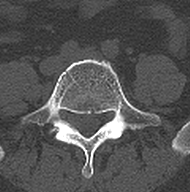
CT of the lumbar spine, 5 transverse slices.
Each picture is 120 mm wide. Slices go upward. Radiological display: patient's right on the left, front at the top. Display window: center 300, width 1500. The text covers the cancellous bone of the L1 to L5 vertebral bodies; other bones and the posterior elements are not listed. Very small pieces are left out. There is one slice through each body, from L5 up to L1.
Image 1, axial: L5, about 160 HU.
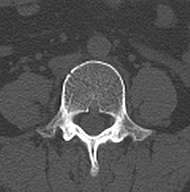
Image 2, axial: L4, about 150 HU.
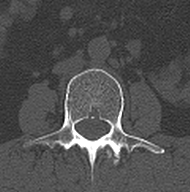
Image 3, axial: L3, about 140 HU.
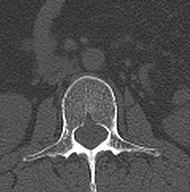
Image 4, axial: L2, about 150 HU.
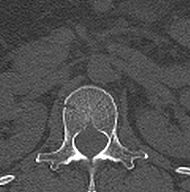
Image 5, axial: L1, about 180 HU.
The cancellous bone measures about 150 HU at L1, 140 HU at L2, 130 HU at L3, 130 HU at L4 and 130 HU at L5.